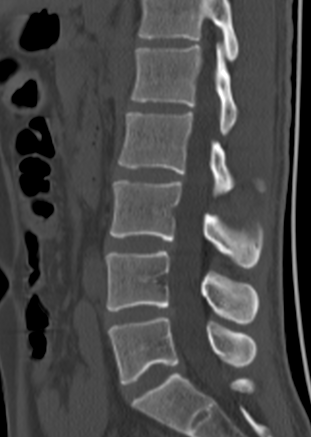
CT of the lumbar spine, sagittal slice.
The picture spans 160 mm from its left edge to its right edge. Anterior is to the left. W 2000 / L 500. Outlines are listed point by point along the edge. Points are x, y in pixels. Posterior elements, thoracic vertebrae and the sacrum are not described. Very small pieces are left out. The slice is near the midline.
L1 vertebral body: outline 190,51 196,53 190,101 135,98 141,53.
The L2 vertebral body is at outline 130,116 189,116 183,167 122,166.
Position of the L3 vertebral body: outline 173,186 179,188 176,205 164,212 172,216 169,236 161,232 112,232 116,188.
The L4 vertebral body is at outline 109,257 167,257 166,275 156,275 152,283 166,285 166,302 129,302 111,308.
The L5 vertebral body is at outline 157,321 170,323 167,326 166,339 170,342 174,358 149,360 131,381 126,381 121,372 112,329 116,325 151,325.
Findings: Lumbar vertebral bodies on this slice: L1, L2, L3, L4 and L5. Trabecular attenuation: 230 HU at L1, 240 HU at L2, 200 HU at L3, 220 HU at L4 and 230 HU at L5. Lordosis from the top of L1 to the bottom of L5 measures about 35°.